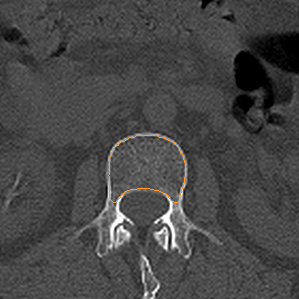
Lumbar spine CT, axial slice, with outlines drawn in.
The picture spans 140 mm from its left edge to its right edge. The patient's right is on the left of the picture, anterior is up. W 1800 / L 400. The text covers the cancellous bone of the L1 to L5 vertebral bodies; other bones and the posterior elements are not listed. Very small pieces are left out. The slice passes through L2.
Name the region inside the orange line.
The L2 body.